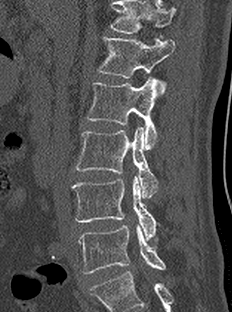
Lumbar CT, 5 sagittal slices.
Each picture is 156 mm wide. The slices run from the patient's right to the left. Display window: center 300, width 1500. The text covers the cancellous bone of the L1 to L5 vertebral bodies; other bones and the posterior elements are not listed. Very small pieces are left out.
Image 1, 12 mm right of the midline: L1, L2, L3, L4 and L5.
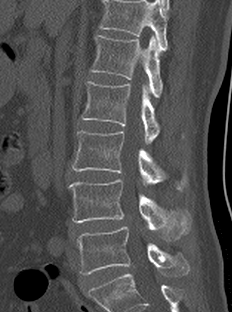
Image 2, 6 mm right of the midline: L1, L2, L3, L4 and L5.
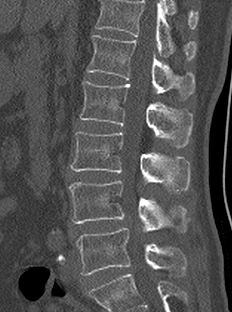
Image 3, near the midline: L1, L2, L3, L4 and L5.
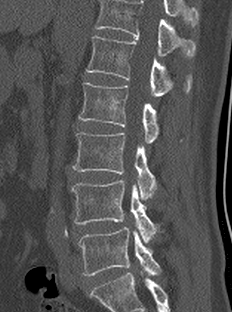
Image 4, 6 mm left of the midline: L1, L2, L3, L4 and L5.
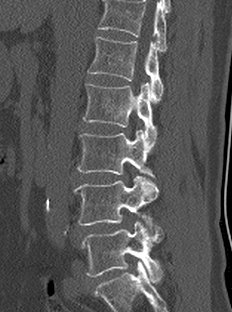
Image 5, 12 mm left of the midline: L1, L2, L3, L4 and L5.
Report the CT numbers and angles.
Summary: The cancellous bone measures about 120 HU at L1, 130 HU at L2, 110 HU at L3, 110 HU at L4 and 110 HU at L5. Lordosis from the top of L1 to the bottom of L5 measures about 20°. Heights of L1 within the cortex: about 23 mm anterior, 22 mm central, 24 mm posterior. Inside its endplates, L4 is about 25 mm high at the front, 22 mm centrally and 24 mm at the back.